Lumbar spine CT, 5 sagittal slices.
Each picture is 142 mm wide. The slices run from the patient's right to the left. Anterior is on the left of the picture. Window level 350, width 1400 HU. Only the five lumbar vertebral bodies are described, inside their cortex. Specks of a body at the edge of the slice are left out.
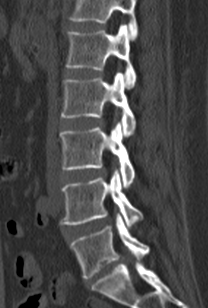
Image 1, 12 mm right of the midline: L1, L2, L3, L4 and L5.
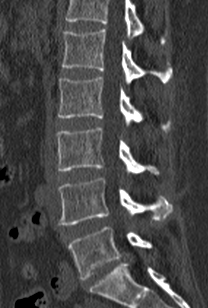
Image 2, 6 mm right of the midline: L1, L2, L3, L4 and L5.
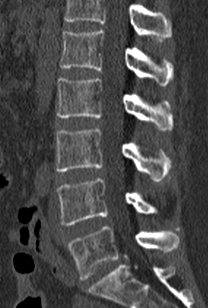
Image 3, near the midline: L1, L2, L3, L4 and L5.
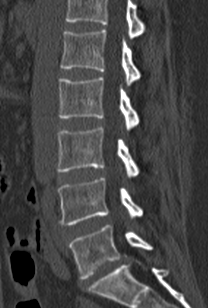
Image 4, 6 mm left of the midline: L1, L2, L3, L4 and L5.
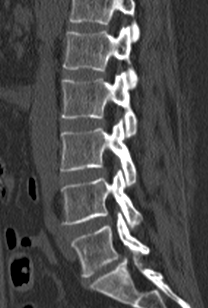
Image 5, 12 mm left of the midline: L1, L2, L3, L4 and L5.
- The cancellous bone measures about 150 HU at L1, 150 HU at L2, 150 HU at L3, 140 HU at L4 and 140 HU at L5.
- The angle between the upper endplate of L1 and the lower endplate of L5 is about 30°.
- Inside its endplates, L1 is about 24 mm high at the front, 21 mm centrally and 25 mm at the back.
- Heights of L4 within the cortex: about 26 mm anterior, 22 mm central, 23 mm posterior.